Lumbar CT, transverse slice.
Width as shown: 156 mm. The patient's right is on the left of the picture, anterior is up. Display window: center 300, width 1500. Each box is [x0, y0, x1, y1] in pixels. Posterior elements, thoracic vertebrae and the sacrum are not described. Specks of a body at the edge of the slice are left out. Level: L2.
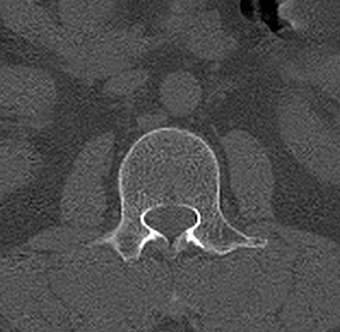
- The L2 vertebral body is shown.
- Cross-sectional area of the cancellous bone of L2: about 13.8 cm².
- The cancellous bone of L2 measures about 80 HU.
Position of the body of L2: box [121, 130, 217, 221].